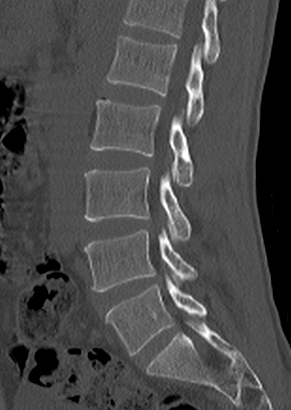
Lumbar CT, sagittal slice.
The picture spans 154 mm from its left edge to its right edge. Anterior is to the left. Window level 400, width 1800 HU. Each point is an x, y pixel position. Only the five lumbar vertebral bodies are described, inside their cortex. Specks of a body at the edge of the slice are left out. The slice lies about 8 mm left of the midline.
Lumbar vertebral bodies on this slice: L1, L2, L3, L4 and L5.
The L1 body is at (137, 63).
The L2 body is at (120, 127).
The L3 body is at (110, 194).
The L4 body is at (119, 260).
L5 body: (137, 320).